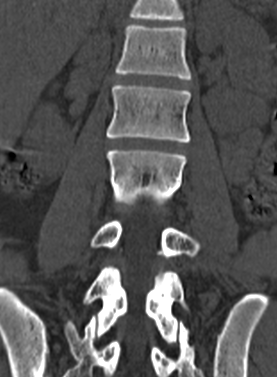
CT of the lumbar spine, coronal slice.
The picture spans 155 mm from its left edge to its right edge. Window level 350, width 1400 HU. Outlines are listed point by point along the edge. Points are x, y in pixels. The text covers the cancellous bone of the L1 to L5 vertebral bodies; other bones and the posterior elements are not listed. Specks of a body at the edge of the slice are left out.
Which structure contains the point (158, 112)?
The L2 body.
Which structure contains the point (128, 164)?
The L3 body.
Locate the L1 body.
Outline 129,26 139,30 183,28 182,55 189,79 179,75 120,73 119,66 128,45.
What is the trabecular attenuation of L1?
Mean attenuation inside L1: about 270 HU.